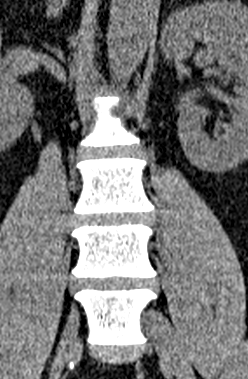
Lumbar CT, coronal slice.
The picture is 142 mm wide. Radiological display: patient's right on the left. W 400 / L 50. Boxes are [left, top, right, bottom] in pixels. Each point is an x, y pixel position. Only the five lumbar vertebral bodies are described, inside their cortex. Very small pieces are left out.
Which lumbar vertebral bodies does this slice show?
L2, L3, L4 and L5.
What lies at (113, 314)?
The L5 vertebral body.
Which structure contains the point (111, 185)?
The L3 vertebral body.
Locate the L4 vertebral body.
Box [77, 226, 152, 276].
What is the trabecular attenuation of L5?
Mean attenuation inside L5: about 250 HU.